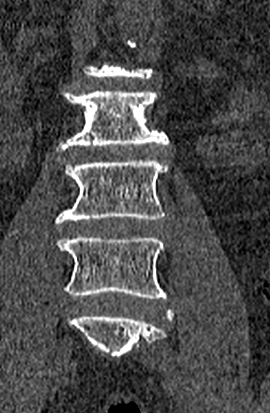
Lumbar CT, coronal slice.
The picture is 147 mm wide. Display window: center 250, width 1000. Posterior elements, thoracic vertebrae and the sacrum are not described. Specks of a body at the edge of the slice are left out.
- The slice shows the L2, L3, L4 and L5 vertebral bodies.
- Trabecular attenuation: 220 HU at L2, 140 HU at L3, 140 HU at L4 and 170 HU at L5.